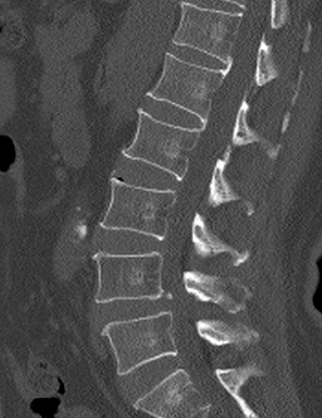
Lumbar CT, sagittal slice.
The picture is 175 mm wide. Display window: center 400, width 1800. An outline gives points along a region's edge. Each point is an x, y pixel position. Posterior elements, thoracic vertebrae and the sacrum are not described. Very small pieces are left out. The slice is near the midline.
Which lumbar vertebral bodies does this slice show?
L1, L2, L3, L4 and L5.
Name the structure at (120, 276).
The L4 body.
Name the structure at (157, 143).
The L2 body.
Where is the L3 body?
Outline (116, 182) (148, 191) (173, 193) (172, 206) (154, 213) (155, 217) (159, 216) (163, 220) (163, 235) (133, 229) (110, 229) (104, 225) (113, 206).
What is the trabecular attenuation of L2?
The cancellous bone of L2 measures about 140 HU.